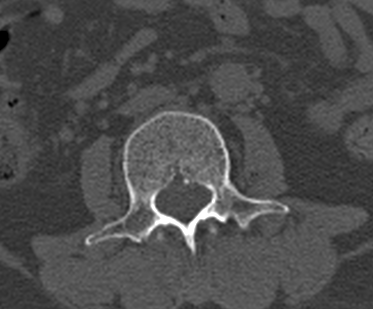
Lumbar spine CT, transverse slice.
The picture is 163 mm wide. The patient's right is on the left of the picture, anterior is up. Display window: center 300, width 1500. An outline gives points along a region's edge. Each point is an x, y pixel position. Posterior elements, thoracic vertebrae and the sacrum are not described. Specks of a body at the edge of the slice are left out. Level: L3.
Position of the L3 body: outline (165, 114) (202, 119) (214, 129) (226, 152) (225, 183) (215, 188) (185, 180) (179, 172) (149, 202) (137, 203) (127, 179) (127, 147) (147, 123).
- The L3 vertebral body is shown.
- Here it is about 43 mm across and 39 mm from front to back.